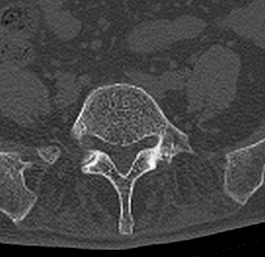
Lumbar spine CT, axial slice.
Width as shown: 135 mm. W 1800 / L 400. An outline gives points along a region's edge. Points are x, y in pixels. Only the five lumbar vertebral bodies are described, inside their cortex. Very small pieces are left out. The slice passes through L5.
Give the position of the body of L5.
Outline (117, 86) (145, 92) (170, 125) (168, 132) (151, 133) (131, 143) (111, 143) (75, 129) (92, 93).
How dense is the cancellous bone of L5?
Mean attenuation inside L5: about 100 HU.